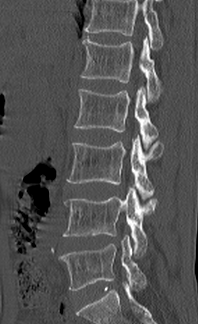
Lumbar CT, 7 sagittal slices.
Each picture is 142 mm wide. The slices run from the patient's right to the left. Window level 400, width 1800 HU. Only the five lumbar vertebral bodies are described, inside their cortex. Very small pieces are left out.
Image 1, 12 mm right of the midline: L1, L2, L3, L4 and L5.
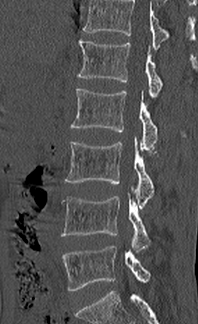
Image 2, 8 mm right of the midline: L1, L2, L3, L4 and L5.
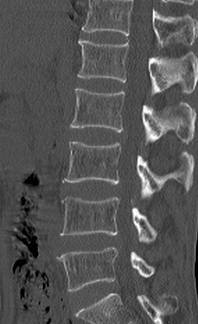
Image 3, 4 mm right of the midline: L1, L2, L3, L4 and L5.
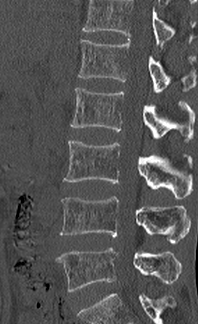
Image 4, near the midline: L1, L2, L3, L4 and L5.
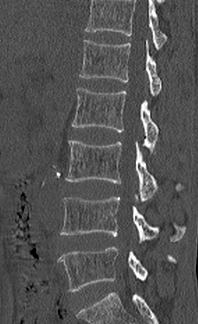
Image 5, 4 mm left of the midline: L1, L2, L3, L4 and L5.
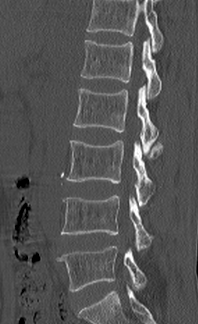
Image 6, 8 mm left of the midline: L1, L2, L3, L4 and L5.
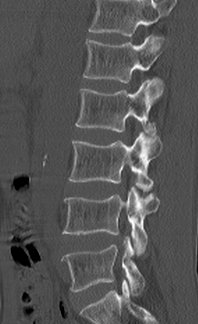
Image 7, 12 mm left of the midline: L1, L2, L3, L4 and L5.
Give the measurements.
The cancellous bone measures about 110 HU at L1, 100 HU at L2, 90 HU at L3, 90 HU at L4 and 100 HU at L5. Lordosis from the top of L1 to the bottom of L5 measures about 20°. Heights of L3 within the cortex: about 28 mm anterior, 22 mm central, 25 mm posterior. Inside its endplates, L2 is about 27 mm high at the front, 22 mm centrally and 25 mm at the back.